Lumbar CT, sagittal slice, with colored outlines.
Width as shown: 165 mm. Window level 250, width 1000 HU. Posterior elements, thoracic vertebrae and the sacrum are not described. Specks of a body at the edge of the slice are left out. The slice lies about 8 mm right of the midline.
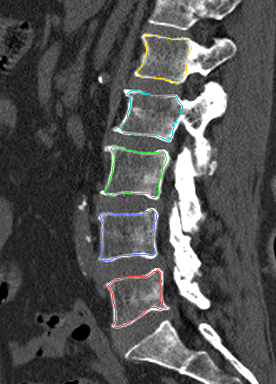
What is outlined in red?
The body of L5. Trabecular attenuation at L5 is about 150 HU.
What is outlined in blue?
The body of L4. Trabecular attenuation at L4 is about 120 HU.
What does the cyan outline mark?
The cancellous bone of the body of L2.
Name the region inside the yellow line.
The body of L1.
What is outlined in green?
The body of L3. Mean attenuation inside L3: about 140 HU.